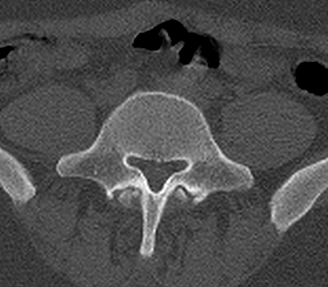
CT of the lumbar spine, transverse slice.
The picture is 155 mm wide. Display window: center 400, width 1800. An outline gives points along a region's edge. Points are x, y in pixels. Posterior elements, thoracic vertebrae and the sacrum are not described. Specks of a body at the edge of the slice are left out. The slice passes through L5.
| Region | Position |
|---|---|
| body of L5 | outline 153,93 178,98 199,112 216,149 214,159 199,163 136,154 116,160 98,156 94,147 110,117 135,95 |
The slice cuts through the L5 vertebral body. Cross-sectional area of the cancellous bone of L5: about 13.5 cm². Trabecular attenuation at L5 is about 270 HU.